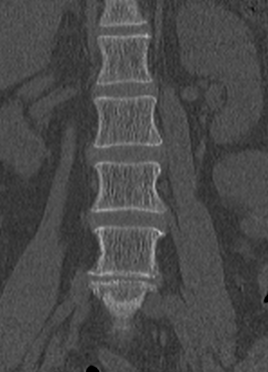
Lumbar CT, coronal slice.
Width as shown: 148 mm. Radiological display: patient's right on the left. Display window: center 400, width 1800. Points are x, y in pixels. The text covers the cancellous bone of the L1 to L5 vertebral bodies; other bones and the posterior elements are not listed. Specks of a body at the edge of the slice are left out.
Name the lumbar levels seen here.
L1, L2, L3, L4 and L5.
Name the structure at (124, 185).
The L3 body.
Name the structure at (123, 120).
The L2 body.
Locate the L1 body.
(124, 55).
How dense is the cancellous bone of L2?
Trabecular attenuation at L2 is about 110 HU.